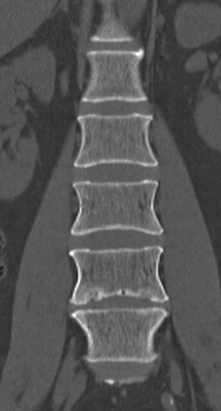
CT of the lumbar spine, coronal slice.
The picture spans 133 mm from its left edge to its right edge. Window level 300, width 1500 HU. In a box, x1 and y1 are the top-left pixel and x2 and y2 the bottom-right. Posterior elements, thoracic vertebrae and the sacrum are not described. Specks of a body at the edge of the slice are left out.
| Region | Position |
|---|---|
| L1 vertebral body | box x1=85 y1=52 x2=143 y2=100 |
| L2 vertebral body | box x1=76 y1=116 x2=155 y2=166 |
| L3 vertebral body | box x1=73 y1=181 x2=161 y2=234 |
| L4 vertebral body | box x1=73 y1=248 x2=166 y2=303 |
| L5 vertebral body | box x1=75 y1=310 x2=164 y2=360 |
The slice shows the L1, L2, L3, L4 and L5 vertebral bodies. The cancellous bone measures about 170 HU at L1, 150 HU at L2, 120 HU at L3, 110 HU at L4 and 150 HU at L5.